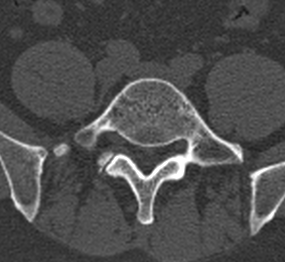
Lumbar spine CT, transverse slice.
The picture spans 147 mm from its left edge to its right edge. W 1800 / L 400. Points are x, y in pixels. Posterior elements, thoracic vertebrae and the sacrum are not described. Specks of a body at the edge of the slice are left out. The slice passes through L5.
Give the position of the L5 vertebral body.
(150, 112).
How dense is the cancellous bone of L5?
The cancellous bone of L5 measures about 170 HU.